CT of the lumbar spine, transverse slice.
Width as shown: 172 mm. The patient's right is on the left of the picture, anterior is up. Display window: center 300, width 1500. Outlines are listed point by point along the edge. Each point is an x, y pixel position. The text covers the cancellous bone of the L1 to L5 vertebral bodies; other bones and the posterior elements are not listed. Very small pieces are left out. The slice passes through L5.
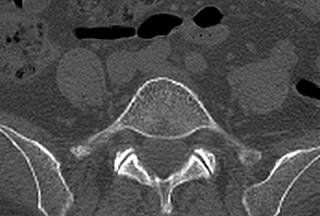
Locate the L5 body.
Outline (152, 81) (171, 81) (187, 89) (212, 125) (175, 136) (149, 135) (121, 126) (128, 108).
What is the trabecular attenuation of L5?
The cancellous bone of L5 measures about 150 HU.